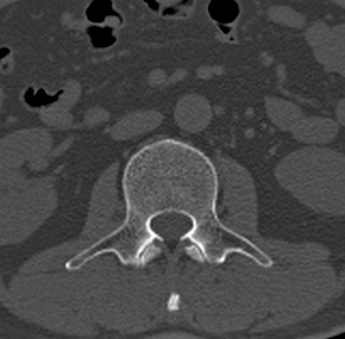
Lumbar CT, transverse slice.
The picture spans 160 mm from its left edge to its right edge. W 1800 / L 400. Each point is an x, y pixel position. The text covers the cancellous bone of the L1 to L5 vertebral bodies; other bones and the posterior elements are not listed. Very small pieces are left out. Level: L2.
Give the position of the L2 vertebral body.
(168, 176).
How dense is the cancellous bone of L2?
Trabecular attenuation at L2 is about 140 HU.